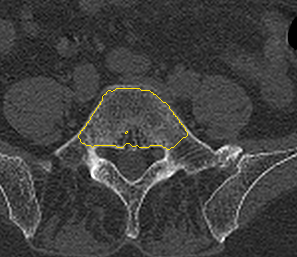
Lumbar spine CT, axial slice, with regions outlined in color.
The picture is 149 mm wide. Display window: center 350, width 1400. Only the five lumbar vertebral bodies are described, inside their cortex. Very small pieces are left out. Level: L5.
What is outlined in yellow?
The body of L5.